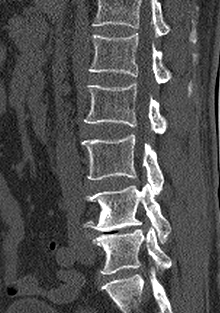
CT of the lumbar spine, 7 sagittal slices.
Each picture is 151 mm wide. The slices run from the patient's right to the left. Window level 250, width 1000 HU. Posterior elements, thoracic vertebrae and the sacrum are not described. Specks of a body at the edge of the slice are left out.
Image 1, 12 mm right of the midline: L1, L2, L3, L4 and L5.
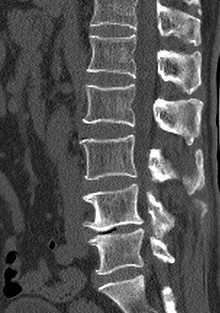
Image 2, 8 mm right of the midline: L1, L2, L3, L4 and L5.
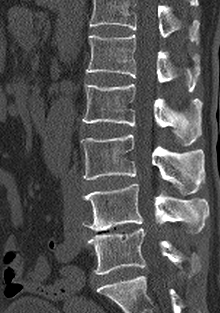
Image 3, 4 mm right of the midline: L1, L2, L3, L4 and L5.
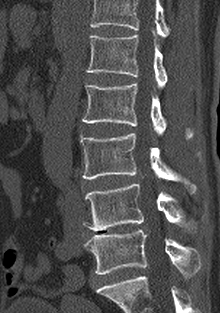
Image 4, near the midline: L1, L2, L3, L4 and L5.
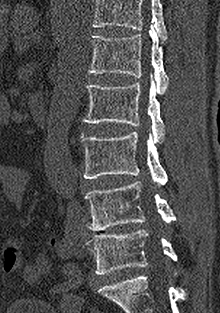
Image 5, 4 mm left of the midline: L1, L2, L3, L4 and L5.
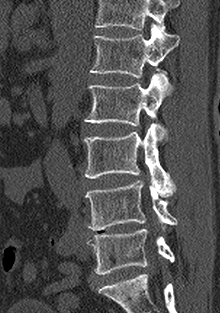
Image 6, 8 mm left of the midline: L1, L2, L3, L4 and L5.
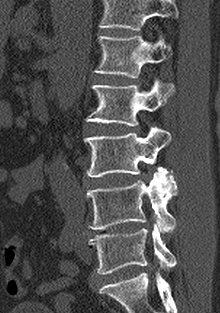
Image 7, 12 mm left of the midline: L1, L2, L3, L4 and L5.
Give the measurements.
- Trabecular attenuation: 120 HU at L1, 110 HU at L2, 110 HU at L3, 110 HU at L4 and 150 HU at L5.
- Lordosis from the top of L1 to the bottom of L5 measures about 10°.
- Heights of L2 within the cortex: about 24 mm anterior, 22 mm central, 25 mm posterior.
- Heights of L1 within the cortex: about 23 mm anterior, 22 mm central, 25 mm posterior.